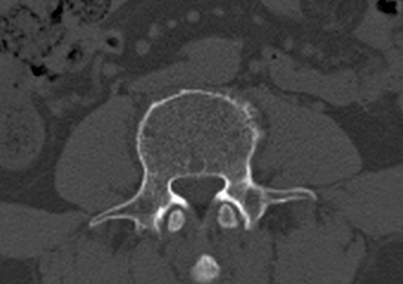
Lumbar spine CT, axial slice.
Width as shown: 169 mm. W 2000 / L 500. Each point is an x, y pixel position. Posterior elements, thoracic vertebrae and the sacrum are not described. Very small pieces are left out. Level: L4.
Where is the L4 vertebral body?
(197, 133).
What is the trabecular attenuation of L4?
The cancellous bone of L4 measures about 90 HU.